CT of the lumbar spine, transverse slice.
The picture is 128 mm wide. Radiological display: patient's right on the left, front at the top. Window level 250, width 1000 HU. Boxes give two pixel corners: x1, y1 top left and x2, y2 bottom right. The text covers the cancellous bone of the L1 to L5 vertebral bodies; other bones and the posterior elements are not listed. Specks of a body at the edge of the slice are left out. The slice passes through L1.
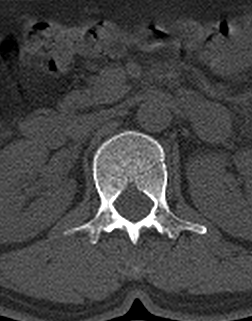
- The slice cuts through the L1 vertebral body.
- The cancellous bone of L1 covers about 8.8 cm² here.
- Trabecular attenuation at L1 is about 250 HU.
Position of the L1 body: box x1=95 y1=134 x2=165 y2=200.